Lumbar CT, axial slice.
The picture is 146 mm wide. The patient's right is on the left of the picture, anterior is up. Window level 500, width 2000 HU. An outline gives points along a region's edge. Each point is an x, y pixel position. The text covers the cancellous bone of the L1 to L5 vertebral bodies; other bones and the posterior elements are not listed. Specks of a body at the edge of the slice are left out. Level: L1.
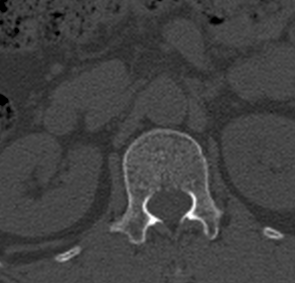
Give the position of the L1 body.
Outline 156,132 177,133 198,146 206,170 204,197 166,182 142,202 131,199 126,156 138,141.
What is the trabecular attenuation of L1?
Mean attenuation inside L1: about 150 HU.